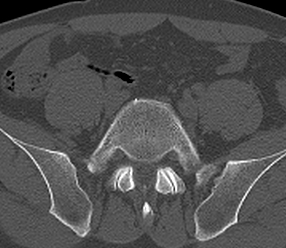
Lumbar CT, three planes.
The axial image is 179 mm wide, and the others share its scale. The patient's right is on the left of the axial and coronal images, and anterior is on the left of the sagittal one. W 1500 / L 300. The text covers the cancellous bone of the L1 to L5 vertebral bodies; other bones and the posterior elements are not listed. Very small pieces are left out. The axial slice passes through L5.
Image 1, axial: L5, about 180 HU.
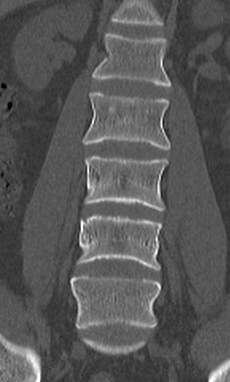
Image 2, coronal: L1, L2, L3, L4 and L5.
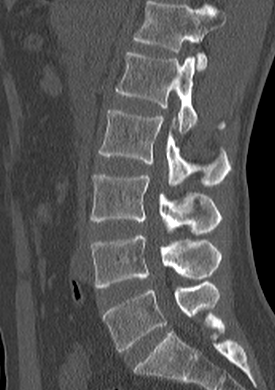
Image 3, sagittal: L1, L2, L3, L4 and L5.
The cancellous bone measures about 140 HU at L1, 160 HU at L2, 160 HU at L3, 160 HU at L4 and 180 HU at L5. Lordosis from the top of L1 to the bottom of L5 measures about 35°. Heights of L3 within the cortex: about 28 mm anterior, 24 mm central, 25 mm posterior. Heights of L4 within the cortex: about 27 mm anterior, 20 mm central, 24 mm posterior.